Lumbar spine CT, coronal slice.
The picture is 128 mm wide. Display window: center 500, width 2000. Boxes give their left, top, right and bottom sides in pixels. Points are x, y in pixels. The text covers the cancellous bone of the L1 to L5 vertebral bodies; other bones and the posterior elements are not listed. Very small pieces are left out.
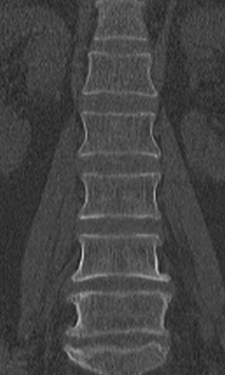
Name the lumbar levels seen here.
L1, L2, L3, L4 and L5.
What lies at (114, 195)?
The body of L3.
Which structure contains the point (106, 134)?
The body of L2.
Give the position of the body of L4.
Box left=75, top=236, right=164, bottom=280.
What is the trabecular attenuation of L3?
Mean attenuation inside L3: about 100 HU.